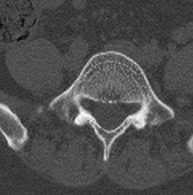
Lumbar spine CT, 5 axial slices.
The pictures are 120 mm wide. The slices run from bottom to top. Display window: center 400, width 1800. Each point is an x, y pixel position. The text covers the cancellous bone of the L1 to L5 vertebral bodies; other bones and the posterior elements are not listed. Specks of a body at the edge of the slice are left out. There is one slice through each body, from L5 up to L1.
Image 1, axial: L5 body at (110, 77).
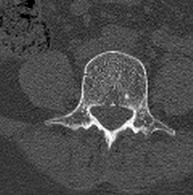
Image 2, axial: L4 body at (121, 78).
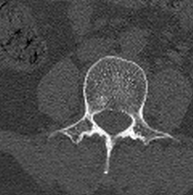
Image 3, axial: L3 body at (111, 81).
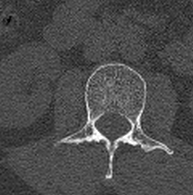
Image 4, axial: L2 body at (114, 86).
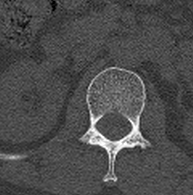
Image 5, axial: L1 body at (115, 89).
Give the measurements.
The cancellous bone measures about 170 HU at L1, 170 HU at L2, 170 HU at L3, 170 HU at L4 and 200 HU at L5.